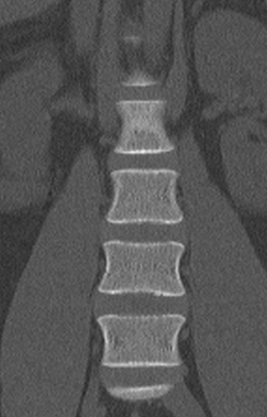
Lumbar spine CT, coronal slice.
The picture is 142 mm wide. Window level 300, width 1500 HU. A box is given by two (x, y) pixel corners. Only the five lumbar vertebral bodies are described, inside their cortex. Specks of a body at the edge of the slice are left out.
The L2 vertebral body is at box (119, 101)-(169, 152).
The L3 vertebral body is at box (108, 172)-(180, 221).
L4 vertebral body: box (100, 243)-(183, 295).
The L5 vertebral body is at box (100, 317)-(183, 366).
- The slice cuts through L2, L3, L4 and L5.